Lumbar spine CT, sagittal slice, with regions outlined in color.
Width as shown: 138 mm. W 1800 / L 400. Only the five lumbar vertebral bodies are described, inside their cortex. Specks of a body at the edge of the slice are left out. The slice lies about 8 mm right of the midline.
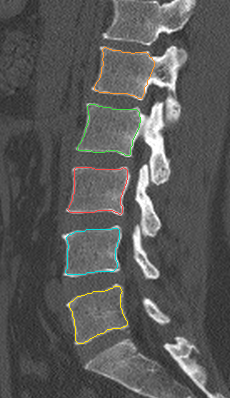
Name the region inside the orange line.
The cancellous bone of the body of L1. Trabecular attenuation at L1 is about 240 HU.
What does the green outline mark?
The body of L2.
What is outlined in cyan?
The cancellous bone of the body of L4.
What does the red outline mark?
The cancellous bone of the body of L3.
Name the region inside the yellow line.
The cancellous bone of the body of L5.